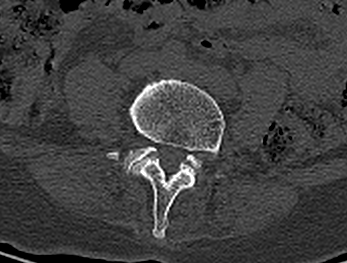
Lumbar CT, transverse slice.
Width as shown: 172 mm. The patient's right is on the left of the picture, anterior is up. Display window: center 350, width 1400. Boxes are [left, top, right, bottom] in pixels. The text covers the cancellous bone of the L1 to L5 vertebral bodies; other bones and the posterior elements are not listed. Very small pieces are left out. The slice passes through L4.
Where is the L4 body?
Box [134, 84, 221, 148].
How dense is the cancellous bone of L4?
Mean attenuation inside L4: about 120 HU.